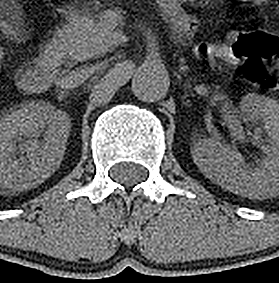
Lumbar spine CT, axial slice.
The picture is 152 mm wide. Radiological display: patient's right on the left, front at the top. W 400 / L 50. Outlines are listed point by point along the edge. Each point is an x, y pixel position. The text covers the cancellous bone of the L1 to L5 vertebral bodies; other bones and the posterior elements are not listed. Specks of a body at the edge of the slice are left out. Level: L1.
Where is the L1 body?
Outline 124,106 149,113 160,126 162,151 155,170 134,159 118,160 105,170 98,167 94,142 98,123 106,113.
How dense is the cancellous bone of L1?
Mean attenuation inside L1: about 170 HU.